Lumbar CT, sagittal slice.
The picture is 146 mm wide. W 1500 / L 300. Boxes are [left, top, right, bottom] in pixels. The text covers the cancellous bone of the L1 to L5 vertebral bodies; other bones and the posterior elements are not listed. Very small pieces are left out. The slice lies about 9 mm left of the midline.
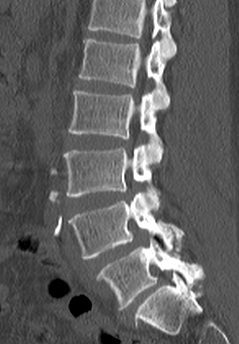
- The slice shows the L1, L2, L3, L4 and L5 vertebral bodies.
- Trabecular attenuation: 210 HU at L1, 210 HU at L2, 220 HU at L3, 220 HU at L4 and 210 HU at L5.
L1 body: box [81, 40, 137, 86].
Position of the L2 body: box [71, 91, 131, 138].
Position of the L3 body: box [68, 150, 125, 196].
The L4 body is at box [72, 203, 131, 257].
Position of the L5 body: box [103, 251, 154, 307].